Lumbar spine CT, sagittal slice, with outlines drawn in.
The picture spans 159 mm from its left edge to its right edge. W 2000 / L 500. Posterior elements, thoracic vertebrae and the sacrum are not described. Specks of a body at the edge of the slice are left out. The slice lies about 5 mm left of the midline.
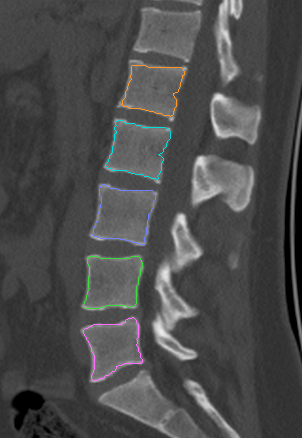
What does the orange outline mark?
The body of L1. The cancellous bone of L1 measures about 280 HU.
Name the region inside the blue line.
The cancellous bone of the body of L3.
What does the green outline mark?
The cancellous bone of the body of L4.
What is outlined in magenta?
The cancellous bone of the body of L5.
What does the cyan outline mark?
The body of L2. Trabecular attenuation at L2 is about 290 HU.